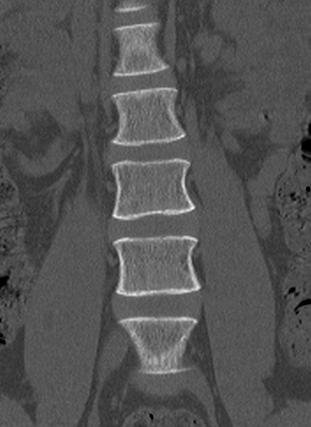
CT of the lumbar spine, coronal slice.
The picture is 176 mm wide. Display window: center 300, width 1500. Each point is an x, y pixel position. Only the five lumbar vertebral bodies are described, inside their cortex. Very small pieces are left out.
Findings: The slice cuts through L1, L2, L3, L4 and L5. Trabecular attenuation: 170 HU at L2, 150 HU at L3, 170 HU at L4 and 140 HU at L5.
The L1 body is at (138, 60).
L2 body: (147, 118).
The L3 body is at (143, 187).
Position of the L4 body: (149, 264).
L5 body: (158, 336).